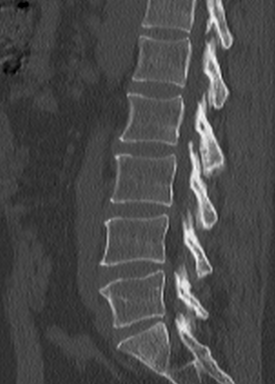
Lumbar CT, sagittal slice.
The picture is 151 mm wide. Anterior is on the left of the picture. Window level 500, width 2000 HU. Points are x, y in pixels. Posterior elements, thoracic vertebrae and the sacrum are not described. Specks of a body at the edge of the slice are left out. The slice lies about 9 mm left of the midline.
The slice cuts through L1, L2, L3, L4 and L5. The cancellous bone measures about 140 HU at L1, 120 HU at L2, 110 HU at L3, 120 HU at L4 and 120 HU at L5.
{"body of L1": "(162, 61)", "body of L2": "(153, 120)", "body of L3": "(140, 179)", "body of L4": "(129, 238)", "body of L5": "(133, 299)"}